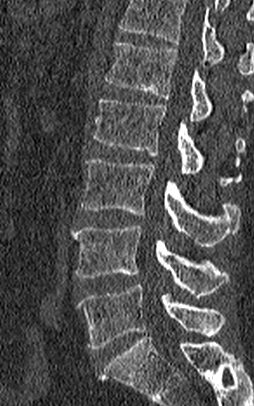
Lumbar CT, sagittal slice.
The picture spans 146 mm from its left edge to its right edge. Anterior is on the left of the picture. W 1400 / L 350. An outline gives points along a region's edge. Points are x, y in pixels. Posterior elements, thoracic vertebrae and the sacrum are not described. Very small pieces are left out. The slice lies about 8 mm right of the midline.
Findings: The slice shows the L1, L2, L3, L4 and L5 vertebral bodies.
The L1 vertebral body is at outline 116,45 175,52 166,97 152,87 128,88 107,81 118,61.
Position of the L2 vertebral body: outline 103,102 163,106 156,130 156,153 96,139.
Position of the L3 vertebral body: outline 89,161 151,167 142,195 142,213 131,208 83,208 90,184.
Position of the L4 vertebral body: outline 135,227 139,230 139,237 134,251 133,273 118,269 88,278 78,276 83,250 78,233 84,229.
Position of the L5 vertebral body: outline 138,287 141,291 139,311 144,330 128,330 98,348 91,348 92,328 85,309 81,307 83,301 101,295 127,293.